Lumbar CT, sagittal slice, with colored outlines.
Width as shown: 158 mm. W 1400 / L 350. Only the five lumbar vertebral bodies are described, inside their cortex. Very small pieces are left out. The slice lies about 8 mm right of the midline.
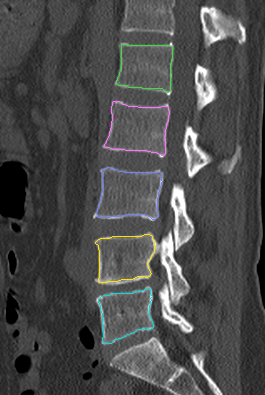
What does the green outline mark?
The cancellous bone of the L1 vertebral body. Trabecular attenuation at L1 is about 160 HU.
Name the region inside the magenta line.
The L2 vertebral body. Mean attenuation inside L2: about 160 HU.
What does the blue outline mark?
The cancellous bone of the L3 vertebral body. The cancellous bone of L3 measures about 160 HU.
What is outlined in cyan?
The cancellous bone of the L5 vertebral body. Mean attenuation inside L5: about 160 HU.
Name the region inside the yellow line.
The cancellous bone of the L4 vertebral body. The cancellous bone of L4 measures about 140 HU.